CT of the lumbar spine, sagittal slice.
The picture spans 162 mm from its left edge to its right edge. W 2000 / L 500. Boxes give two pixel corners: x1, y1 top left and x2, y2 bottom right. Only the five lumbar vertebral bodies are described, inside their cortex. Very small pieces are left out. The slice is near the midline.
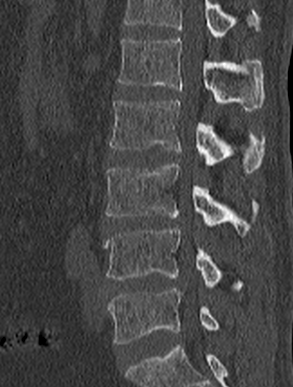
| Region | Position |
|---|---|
| L1 body | box x1=120 y1=39 x2=180 y2=90 |
| L2 body | box x1=111 y1=102 x2=178 y2=151 |
| L3 body | box x1=108 y1=166 x2=177 y2=218 |
| L4 body | box x1=108 y1=231 x2=178 y2=278 |
| L5 body | box x1=111 y1=290 x2=178 y2=343 |
Lumbar vertebral bodies on this slice: L1, L2, L3, L4 and L5.